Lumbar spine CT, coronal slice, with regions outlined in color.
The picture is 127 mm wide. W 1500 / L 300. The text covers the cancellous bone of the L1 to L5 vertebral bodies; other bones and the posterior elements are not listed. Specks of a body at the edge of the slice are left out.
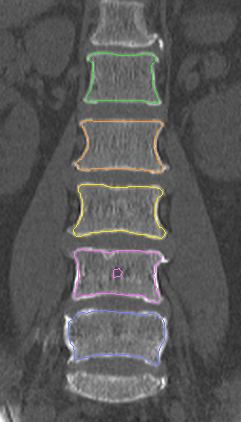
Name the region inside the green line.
The cancellous bone of the L1 vertebral body. Trabecular attenuation at L1 is about 150 HU.
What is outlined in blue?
The L5 vertebral body. Mean attenuation inside L5: about 200 HU.
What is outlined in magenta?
The L4 vertebral body. Mean attenuation inside L4: about 190 HU.
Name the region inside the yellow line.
The cancellous bone of the L3 vertebral body. The cancellous bone of L3 measures about 190 HU.
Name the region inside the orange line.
The L2 vertebral body. Trabecular attenuation at L2 is about 180 HU.